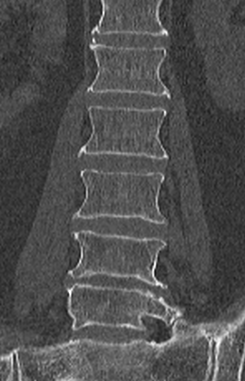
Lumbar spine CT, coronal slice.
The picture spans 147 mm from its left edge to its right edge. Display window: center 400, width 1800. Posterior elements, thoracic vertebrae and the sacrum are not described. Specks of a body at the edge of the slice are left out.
- The slice cuts through L1, L2, L3, L4 and L5.
- The cancellous bone measures about 130 HU at L1, 100 HU at L2, 120 HU at L3, 90 HU at L4 and 120 HU at L5.